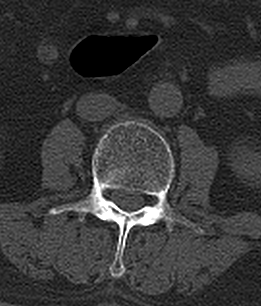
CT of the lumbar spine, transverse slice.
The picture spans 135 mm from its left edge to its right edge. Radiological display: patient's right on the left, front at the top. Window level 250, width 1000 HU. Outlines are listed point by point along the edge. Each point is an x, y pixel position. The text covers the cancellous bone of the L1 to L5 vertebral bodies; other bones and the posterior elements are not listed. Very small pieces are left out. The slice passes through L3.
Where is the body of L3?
Outline 128,123 139,123 157,134 170,153 171,175 162,193 99,185 96,180 94,160 100,143 112,129.
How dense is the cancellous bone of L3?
The cancellous bone of L3 measures about 70 HU.